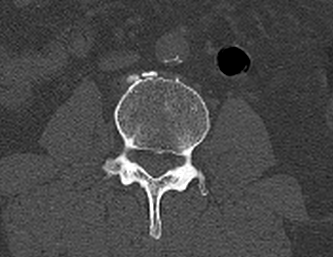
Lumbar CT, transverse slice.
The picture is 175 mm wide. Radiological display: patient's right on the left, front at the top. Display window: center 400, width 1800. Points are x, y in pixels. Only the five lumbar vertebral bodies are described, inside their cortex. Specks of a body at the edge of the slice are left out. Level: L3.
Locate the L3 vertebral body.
(165, 115).
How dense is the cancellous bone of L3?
The cancellous bone of L3 measures about 160 HU.